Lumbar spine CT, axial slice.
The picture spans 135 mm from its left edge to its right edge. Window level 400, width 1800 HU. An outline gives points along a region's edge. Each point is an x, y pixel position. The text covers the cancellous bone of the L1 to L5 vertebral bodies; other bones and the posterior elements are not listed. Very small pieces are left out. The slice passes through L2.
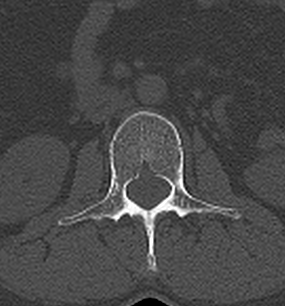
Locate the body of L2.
Outline (140, 112) (155, 114) (175, 129) (182, 150) (176, 184) (144, 168) (124, 186) (114, 184) (114, 136).
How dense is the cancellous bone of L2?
Mean attenuation inside L2: about 150 HU.